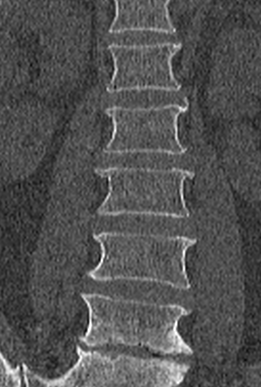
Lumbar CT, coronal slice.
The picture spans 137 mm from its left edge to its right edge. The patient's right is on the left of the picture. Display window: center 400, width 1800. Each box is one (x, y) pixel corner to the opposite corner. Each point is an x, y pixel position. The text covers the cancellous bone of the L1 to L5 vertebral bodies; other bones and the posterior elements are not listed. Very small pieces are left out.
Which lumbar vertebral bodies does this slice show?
L1, L2, L3, L4 and L5.
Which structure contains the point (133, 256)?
The body of L4.
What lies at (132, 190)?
The body of L3.
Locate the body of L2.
Box (107, 106) to (183, 153).
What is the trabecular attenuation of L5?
Mean attenuation inside L5: about 210 HU.